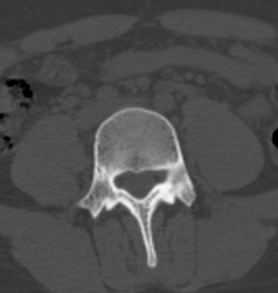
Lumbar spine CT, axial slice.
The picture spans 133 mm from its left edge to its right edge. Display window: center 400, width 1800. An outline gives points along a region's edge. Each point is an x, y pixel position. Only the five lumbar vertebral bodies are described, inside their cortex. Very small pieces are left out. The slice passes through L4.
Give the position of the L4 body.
Outline 136,109 169,125 179,160 139,171 119,170 106,177 96,163 99,130 117,113.
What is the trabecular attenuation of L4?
Mean attenuation inside L4: about 300 HU.